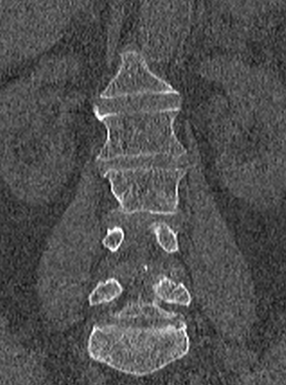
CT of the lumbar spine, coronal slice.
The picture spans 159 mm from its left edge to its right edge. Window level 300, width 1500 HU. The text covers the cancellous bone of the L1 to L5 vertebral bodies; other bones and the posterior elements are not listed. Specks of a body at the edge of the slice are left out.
Findings: The slice shows the L1, L2, L3, L4 and L5 vertebral bodies. The cancellous bone measures about 70 HU at L1, 70 HU at L2 and 110 HU at L3.